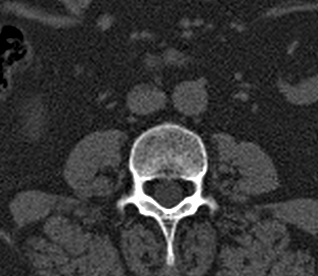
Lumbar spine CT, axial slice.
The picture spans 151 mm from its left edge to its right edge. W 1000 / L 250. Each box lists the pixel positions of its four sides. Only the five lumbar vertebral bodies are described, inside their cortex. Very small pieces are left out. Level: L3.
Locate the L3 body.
Box left=132, top=126, right=205, bottom=178.
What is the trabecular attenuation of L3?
The cancellous bone of L3 measures about 200 HU.